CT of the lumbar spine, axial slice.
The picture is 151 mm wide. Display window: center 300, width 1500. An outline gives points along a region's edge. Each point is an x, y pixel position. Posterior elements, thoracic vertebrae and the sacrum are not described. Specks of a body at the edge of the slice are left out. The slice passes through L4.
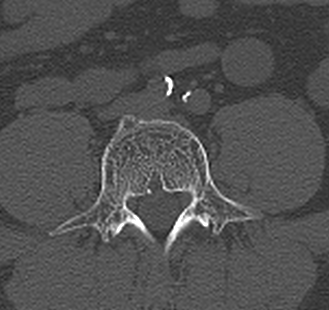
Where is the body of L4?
Outline 128,122 170,123 188,132 202,148 211,195 198,197 190,188 168,189 160,176 156,184 150,179 147,191 127,194 119,205 105,202 106,153.
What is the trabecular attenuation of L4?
The cancellous bone of L4 measures about 100 HU.